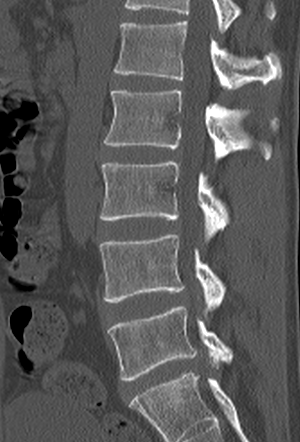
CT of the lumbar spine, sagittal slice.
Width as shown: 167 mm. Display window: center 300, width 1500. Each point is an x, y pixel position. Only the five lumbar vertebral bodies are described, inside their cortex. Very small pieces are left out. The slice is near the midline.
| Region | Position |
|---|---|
| body of L1 | (148, 49) |
| body of L2 | (138, 119) |
| body of L3 | (130, 191) |
| body of L4 | (131, 266) |
| body of L5 | (143, 343) |
The slice shows the L1, L2, L3, L4 and L5 vertebral bodies. The angle between the upper endplate of L1 and the lower endplate of L5 is about 25°. Inside its endplates, L5 is about 30 mm high at the front, 24 mm centrally and 26 mm at the back.